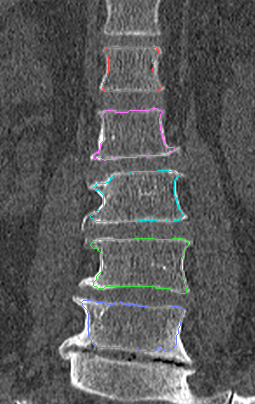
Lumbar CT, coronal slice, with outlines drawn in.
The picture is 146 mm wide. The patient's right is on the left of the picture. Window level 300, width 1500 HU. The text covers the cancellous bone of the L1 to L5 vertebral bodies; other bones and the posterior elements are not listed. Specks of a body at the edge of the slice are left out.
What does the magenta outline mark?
The body of L2. Trabecular attenuation at L2 is about 120 HU.
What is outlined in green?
The cancellous bone of the body of L4. The cancellous bone of L4 measures about 130 HU.
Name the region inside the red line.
The body of L1.
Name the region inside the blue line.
The body of L5. Trabecular attenuation at L5 is about 160 HU.
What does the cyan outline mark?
The cancellous bone of the body of L3. Trabecular attenuation at L3 is about 150 HU.